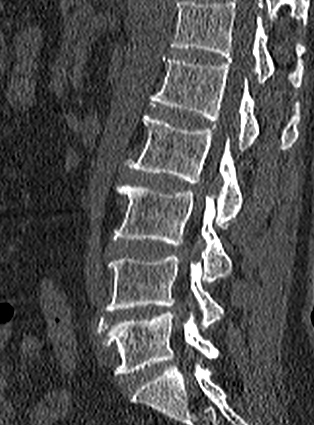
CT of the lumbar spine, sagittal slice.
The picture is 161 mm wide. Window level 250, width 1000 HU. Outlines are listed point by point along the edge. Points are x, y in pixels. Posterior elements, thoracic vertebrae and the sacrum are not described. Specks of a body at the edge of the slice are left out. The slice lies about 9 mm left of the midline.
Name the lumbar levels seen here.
L1, L2, L3, L4 and L5.
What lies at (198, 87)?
The L1 body.
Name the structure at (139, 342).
The L5 body.
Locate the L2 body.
Outline (147, 120) (165, 124) (171, 130) (208, 130) (208, 144) (196, 181) (171, 171) (148, 171) (130, 165) (131, 161) (139, 163) (146, 151) (151, 137).
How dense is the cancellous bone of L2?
The cancellous bone of L2 measures about 150 HU.